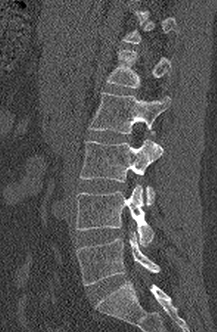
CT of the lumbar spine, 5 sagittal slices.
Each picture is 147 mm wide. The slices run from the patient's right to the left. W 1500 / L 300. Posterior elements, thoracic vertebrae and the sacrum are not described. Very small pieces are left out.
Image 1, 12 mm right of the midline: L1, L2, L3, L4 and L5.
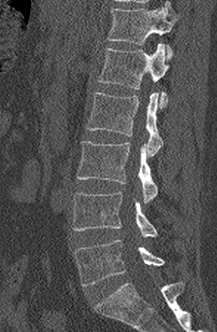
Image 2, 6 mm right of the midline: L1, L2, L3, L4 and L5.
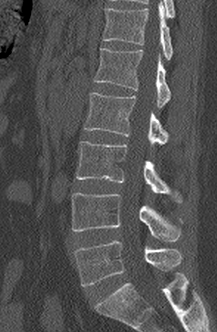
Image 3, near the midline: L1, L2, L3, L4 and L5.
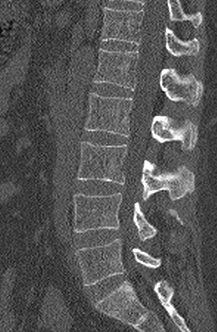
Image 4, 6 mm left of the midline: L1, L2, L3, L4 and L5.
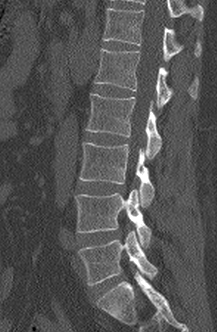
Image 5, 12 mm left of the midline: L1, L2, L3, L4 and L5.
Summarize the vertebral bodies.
- Trabecular attenuation: 130 HU at L1, 120 HU at L2, 120 HU at L3, 120 HU at L4 and 120 HU at L5.
- Lordosis from the top of L1 to the bottom of L5 measures about 20°.
- Heights of L3 within the cortex: about 24 mm anterior, 21 mm central, 24 mm posterior.
- Inside its endplates, L4 is about 24 mm high at the front, 20 mm centrally and 22 mm at the back.